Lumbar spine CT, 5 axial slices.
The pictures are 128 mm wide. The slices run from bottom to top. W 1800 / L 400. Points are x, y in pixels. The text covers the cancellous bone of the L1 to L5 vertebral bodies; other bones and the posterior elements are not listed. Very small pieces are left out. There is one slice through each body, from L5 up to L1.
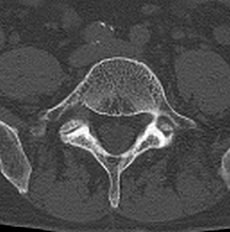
Image 1, axial: L5 vertebral body at (117, 86).
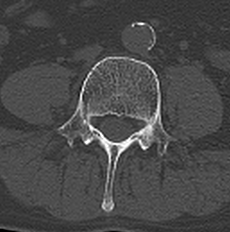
Image 2, axial: L4 vertebral body at (121, 85).
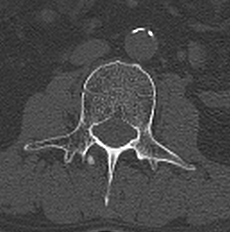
Image 3, axial: L3 vertebral body at (116, 90).
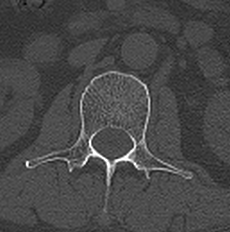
Image 4, axial: L2 vertebral body at (115, 99).
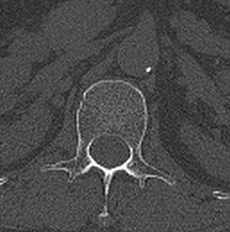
Image 5, axial: L1 vertebral body at (114, 107).
Summary: The cancellous bone measures about 100 HU at L1, 100 HU at L2, 100 HU at L3, 100 HU at L4 and 130 HU at L5.